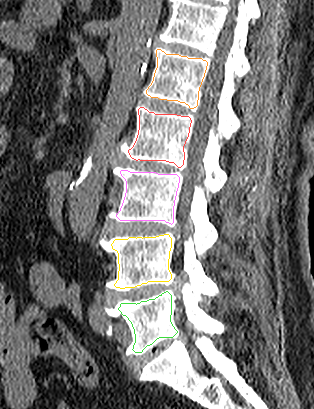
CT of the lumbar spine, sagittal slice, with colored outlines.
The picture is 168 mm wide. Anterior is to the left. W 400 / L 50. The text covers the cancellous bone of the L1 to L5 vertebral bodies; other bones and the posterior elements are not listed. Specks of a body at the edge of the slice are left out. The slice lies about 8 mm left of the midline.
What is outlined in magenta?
The cancellous bone of the body of L3. The cancellous bone of L3 measures about 190 HU.
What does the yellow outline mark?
The cancellous bone of the body of L4. The cancellous bone of L4 measures about 170 HU.
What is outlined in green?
The body of L5.
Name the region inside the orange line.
The body of L1. Trabecular attenuation at L1 is about 170 HU.
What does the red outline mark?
The cancellous bone of the body of L2. Trabecular attenuation at L2 is about 160 HU.